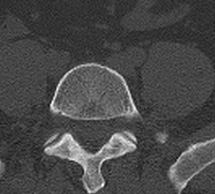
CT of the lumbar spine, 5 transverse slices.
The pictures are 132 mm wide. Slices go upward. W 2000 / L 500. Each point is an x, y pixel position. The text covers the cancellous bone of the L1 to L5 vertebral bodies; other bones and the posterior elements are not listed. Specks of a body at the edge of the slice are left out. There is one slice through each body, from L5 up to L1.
Image 1, axial: L5 body at (89, 91).
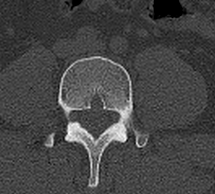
Image 2, axial: L4 body at (84, 79).
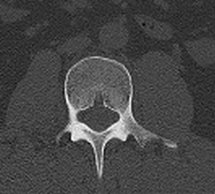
Image 3, axial: L3 body at (95, 77).
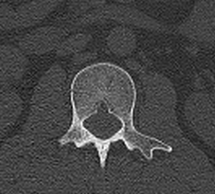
Image 4, axial: L2 body at (103, 83).
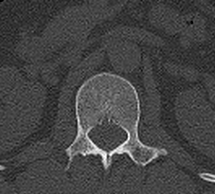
Image 5, axial: L1 body at (104, 96).
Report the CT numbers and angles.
Trabecular attenuation: 240 HU at L1, 250 HU at L2, 240 HU at L3, 240 HU at L4 and 240 HU at L5.